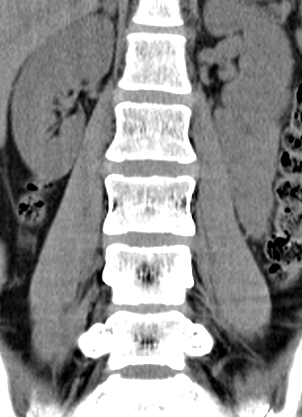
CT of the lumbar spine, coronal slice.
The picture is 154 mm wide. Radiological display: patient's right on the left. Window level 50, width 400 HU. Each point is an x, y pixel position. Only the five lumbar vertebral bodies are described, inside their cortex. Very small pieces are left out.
The slice shows the L1, L2, L3, L4 and L5 vertebral bodies.
L1 vertebral body: (155, 62).
Position of the L2 vertebral body: (144, 132).
Position of the L3 vertebral body: (136, 202).
Position of the L4 vertebral body: (142, 274).
The L5 vertebral body is at (137, 339).